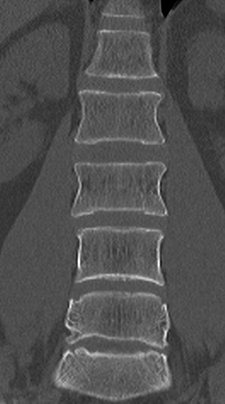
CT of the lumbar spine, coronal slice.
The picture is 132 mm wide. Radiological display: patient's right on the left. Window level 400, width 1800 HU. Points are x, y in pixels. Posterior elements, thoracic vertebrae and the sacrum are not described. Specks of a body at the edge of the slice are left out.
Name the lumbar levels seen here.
L1, L2, L3, L4 and L5.
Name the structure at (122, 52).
The L1 vertebral body.
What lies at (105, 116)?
The L2 vertebral body.
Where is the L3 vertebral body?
(102, 186).
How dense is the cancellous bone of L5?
Mean attenuation inside L5: about 130 HU.